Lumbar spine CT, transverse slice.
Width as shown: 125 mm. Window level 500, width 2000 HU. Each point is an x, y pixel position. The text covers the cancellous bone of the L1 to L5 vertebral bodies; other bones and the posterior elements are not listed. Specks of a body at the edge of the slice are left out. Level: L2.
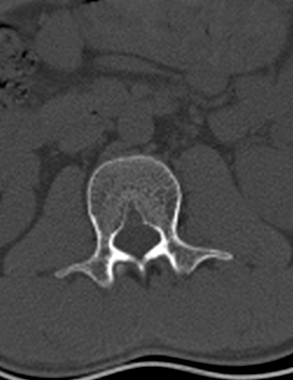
- The L2 vertebral body is shown.
- The cancellous bone of L2 covers about 9.5 cm² here.
- The cancellous bone of L2 measures about 180 HU.
Position of the L2 body: (139, 183).